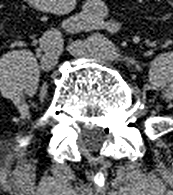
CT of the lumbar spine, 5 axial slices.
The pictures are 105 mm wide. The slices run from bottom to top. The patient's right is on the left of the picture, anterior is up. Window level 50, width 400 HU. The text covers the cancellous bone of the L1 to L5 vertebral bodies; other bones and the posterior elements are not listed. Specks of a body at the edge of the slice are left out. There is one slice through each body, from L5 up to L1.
Image 1, axial: L5, about 150 HU.
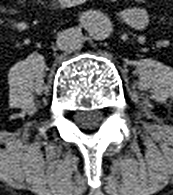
Image 2, axial: L4, about 150 HU.
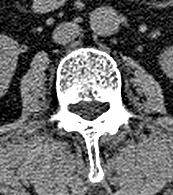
Image 3, axial: L3, about 160 HU.
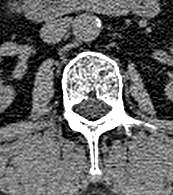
Image 4, axial: L2, about 130 HU.
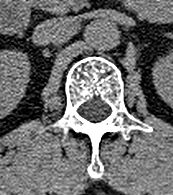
Image 5, axial: L1, about 120 HU.
Trabecular attenuation: 100 HU at L1, 110 HU at L2, 130 HU at L3, 130 HU at L4 and 140 HU at L5.